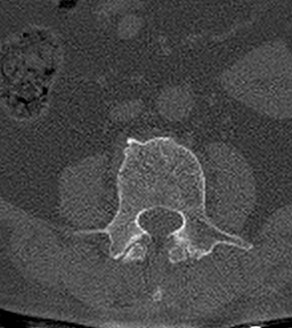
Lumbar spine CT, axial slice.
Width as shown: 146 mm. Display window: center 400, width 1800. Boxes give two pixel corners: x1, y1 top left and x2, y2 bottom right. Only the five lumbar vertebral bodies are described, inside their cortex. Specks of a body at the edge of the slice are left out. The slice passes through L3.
Findings: The slice cuts through the L3 vertebral body. The cancellous bone of L3 covers about 13.4 cm² here. Trabecular attenuation at L3 is about 160 HU.
The L3 vertebral body is at box x1=119 y1=139 x2=203 y2=221.